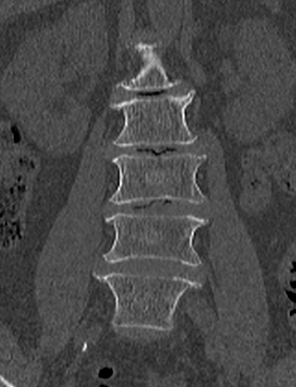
CT of the lumbar spine, coronal slice.
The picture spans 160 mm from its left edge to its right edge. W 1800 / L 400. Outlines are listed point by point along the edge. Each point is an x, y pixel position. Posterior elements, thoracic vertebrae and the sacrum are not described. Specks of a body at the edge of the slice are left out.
Findings: The slice cuts through L1, L2, L3, L4 and L5. The cancellous bone measures about 90 HU at L2, 90 HU at L3, 80 HU at L4 and 90 HU at L5.
Position of the L1 body: outline (153, 66) (156, 66) (160, 70) (164, 76) (164, 79) (168, 84) (167, 85) (163, 87) (151, 87) (145, 85) (140, 88) (127, 86) (127, 83) (130, 84) (138, 81).
L2 body: outline (165, 97) (188, 98) (183, 120) (191, 142) (118, 144) (127, 128) (124, 105).
Position of the L3 body: outline (120, 157) (203, 157) (194, 173) (201, 201) (169, 196) (114, 201) (121, 185).
The L4 body is at outline (116, 216) (182, 216) (198, 221) (190, 236) (190, 248) (199, 264) (152, 255) (107, 260) (118, 240) (116, 225) (109, 223).
Position of the L5 body: outline (111, 275) (181, 279) (190, 288) (177, 297) (167, 327) (116, 325) (118, 299) (105, 281).